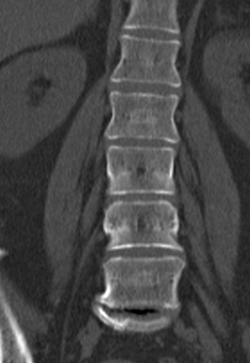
Lumbar spine CT, coronal slice.
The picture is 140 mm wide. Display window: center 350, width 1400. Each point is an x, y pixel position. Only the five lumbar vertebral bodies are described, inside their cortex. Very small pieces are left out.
Position of the body of L1: (152, 61).
The body of L2 is at (141, 115).
Position of the body of L3: (159, 161).
The body of L4 is at (121, 218).
Body of L5: (130, 281).
- The slice cuts through L1, L2, L3, L4 and L5.
- Trabecular attenuation: 140 HU at L1, 180 HU at L2, 230 HU at L3, 230 HU at L4 and 170 HU at L5.